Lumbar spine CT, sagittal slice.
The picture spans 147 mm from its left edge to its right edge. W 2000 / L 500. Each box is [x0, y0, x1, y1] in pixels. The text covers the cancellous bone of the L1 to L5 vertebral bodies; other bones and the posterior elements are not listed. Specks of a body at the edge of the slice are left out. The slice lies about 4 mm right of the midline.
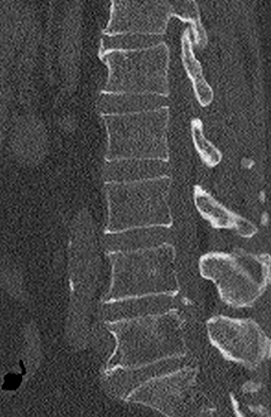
Position of the body of L1: box [103, 44, 167, 95].
The body of L2 is at box [104, 108, 167, 161].
Body of L3: box [106, 178, 169, 232].
Position of the body of L4: box [104, 244, 177, 302].
Body of L5: box [110, 311, 184, 368].
The slice shows the L1, L2, L3, L4 and L5 vertebral bodies. Trabecular attenuation: 110 HU at L1, 100 HU at L2, 80 HU at L3, 90 HU at L4 and 80 HU at L5. The angle between the upper endplate of L1 and the lower endplate of L5 is about 10°.